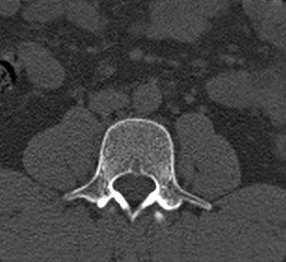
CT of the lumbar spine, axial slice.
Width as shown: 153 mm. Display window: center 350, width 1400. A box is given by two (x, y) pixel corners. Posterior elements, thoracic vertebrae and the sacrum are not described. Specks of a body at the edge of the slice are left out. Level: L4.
- The L4 vertebral body is shown.
- The cancellous bone of L4 covers about 9.7 cm² here.
- The cancellous bone of L4 measures about 190 HU.
The L4 vertebral body is at box (101, 121)-(171, 184).